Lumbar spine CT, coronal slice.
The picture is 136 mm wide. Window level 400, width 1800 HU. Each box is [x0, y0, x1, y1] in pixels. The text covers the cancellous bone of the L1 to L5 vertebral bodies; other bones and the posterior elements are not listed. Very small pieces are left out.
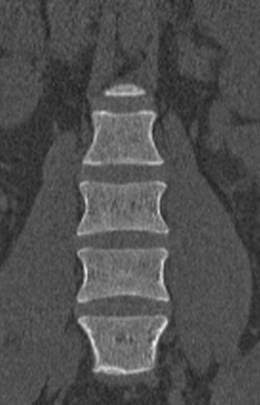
Findings: Lumbar vertebral bodies on this slice: L1, L2, L3, L4 and L5.
Position of the body of L1: box [113, 89, 136, 95].
The body of L2 is at box [87, 116, 158, 164].
Body of L3: box [80, 183, 167, 234].
The body of L4 is at box [80, 248, 166, 299].
Position of the body of L5: box [82, 316, 165, 370].